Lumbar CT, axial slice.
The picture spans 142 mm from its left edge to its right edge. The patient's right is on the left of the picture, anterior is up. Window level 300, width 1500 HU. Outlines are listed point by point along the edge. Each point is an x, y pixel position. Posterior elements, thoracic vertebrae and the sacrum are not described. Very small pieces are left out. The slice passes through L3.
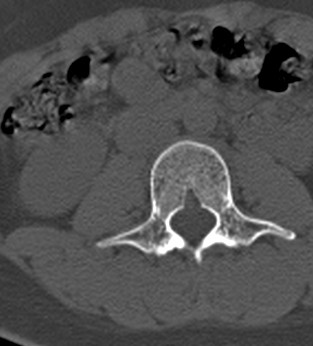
- The slice cuts through the L3 vertebral body.
- The cancellous bone of L3 covers about 8.3 cm² here.
- Mean attenuation inside L3: about 200 HU.
L3 vertebral body: outline (178, 144) (208, 147) (224, 163) (228, 206) (223, 215) (206, 206) (199, 194) (192, 189) (164, 221) (160, 219) (153, 201) (153, 172) (160, 158).